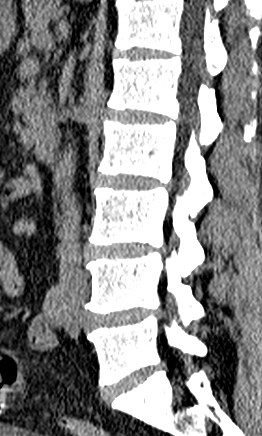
Lumbar spine CT, sagittal slice.
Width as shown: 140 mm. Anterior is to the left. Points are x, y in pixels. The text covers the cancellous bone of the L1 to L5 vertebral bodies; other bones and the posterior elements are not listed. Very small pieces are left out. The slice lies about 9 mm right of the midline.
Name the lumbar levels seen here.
L1, L2, L3, L4 and L5.
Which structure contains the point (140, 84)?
The L1 body.
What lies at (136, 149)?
The L2 body.
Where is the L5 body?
(122, 349).